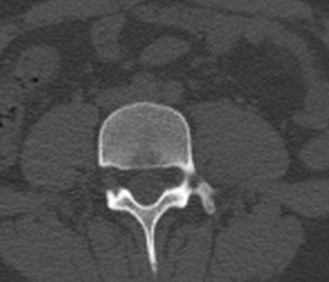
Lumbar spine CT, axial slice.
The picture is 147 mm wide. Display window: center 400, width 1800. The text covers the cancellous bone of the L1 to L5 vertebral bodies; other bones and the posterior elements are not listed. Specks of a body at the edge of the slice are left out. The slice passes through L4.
The slice cuts through the L4 vertebral body. Here it is about 39 mm across and 27 mm from front to back.